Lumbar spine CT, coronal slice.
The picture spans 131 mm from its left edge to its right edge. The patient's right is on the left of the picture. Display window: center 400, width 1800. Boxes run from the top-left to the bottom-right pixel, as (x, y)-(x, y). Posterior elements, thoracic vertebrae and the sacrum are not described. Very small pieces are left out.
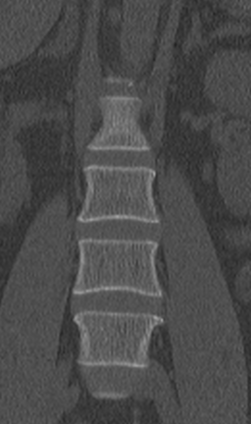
{"L2 vertebral body": "box (92, 126)-(144, 150); box (109, 98)-(131, 111)", "L3 vertebral body": "box (82, 167)-(157, 221)", "L4 vertebral body": "box (76, 242)-(159, 296)", "L5 vertebral body": "box (78, 313)-(157, 365)"}
Lumbar vertebral bodies on this slice: L2, L3, L4 and L5. Trabecular attenuation: 140 HU at L3, 130 HU at L4 and 140 HU at L5.